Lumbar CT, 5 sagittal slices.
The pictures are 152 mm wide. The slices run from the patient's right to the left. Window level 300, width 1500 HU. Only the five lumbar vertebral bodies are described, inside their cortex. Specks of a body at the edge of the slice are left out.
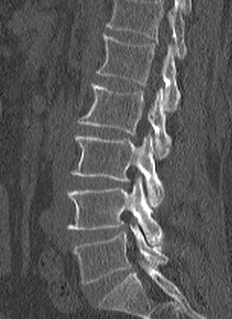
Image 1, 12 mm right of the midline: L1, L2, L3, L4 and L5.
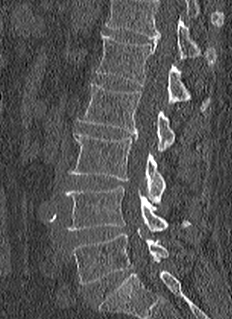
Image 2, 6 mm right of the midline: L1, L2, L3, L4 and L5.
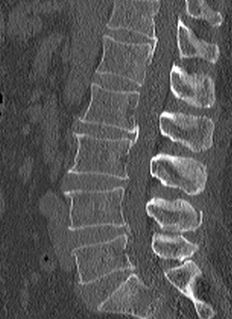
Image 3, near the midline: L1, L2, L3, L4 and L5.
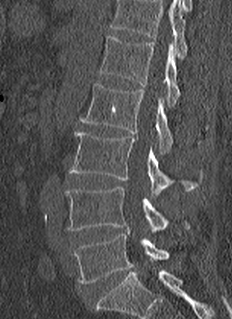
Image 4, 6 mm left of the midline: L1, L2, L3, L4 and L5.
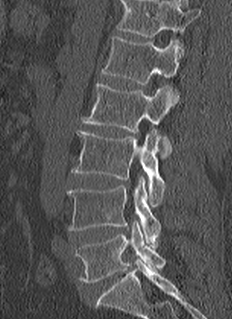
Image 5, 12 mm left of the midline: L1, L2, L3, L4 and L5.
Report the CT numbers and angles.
The cancellous bone measures about 100 HU at L1, 100 HU at L2, 90 HU at L3, 90 HU at L4 and 110 HU at L5. The angle between the upper endplate of L1 and the lower endplate of L5 is about 30°. Heights of L4 within the cortex: about 25 mm anterior, 21 mm central, 25 mm posterior. Inside its endplates, L3 is about 26 mm high at the front, 22 mm centrally and 26 mm at the back.